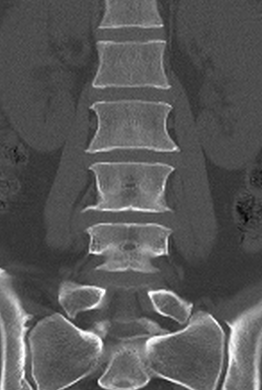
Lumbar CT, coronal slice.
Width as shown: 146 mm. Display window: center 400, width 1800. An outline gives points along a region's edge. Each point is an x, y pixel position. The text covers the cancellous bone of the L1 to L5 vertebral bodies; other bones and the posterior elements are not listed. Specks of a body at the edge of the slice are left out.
The slice shows the L1, L2, L3 and L4 vertebral bodies. The cancellous bone measures about 200 HU at L1, 220 HU at L2, 260 HU at L3 and 240 HU at L4.
{"body of L1": "outline (157, 42) (163, 43) (161, 68) (167, 87) (94, 85) (102, 64) (100, 44)", "body of L2": "outline (118, 101) (167, 105) (164, 130) (174, 149) (114, 146) (90, 151) (100, 129) (94, 106)", "body of L3": "outline (97, 164) (161, 164) (171, 168) (157, 199) (159, 209) (98, 208) (103, 194) (93, 168), except outline (131, 182) (136, 185) (135, 189) (127, 190) (123, 188) (126, 183)", "body of L4": "outline (119, 224) (127, 226) (155, 225) (162, 228) (167, 232) (164, 249) (153, 252) (149, 249) (142, 249) (136, 243) (127, 241) (115, 247) (93, 251) (91, 232) (94, 228) (99, 225)"}